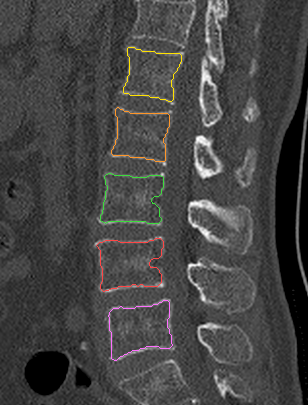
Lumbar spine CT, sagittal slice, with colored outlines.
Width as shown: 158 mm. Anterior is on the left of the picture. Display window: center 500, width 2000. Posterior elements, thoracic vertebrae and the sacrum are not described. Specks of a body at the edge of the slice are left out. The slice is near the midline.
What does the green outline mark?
The cancellous bone of the L3 vertebral body.
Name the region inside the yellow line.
The cancellous bone of the L1 vertebral body.
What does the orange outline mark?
The cancellous bone of the L2 vertebral body.
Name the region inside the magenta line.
The cancellous bone of the L5 vertebral body.
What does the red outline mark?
The cancellous bone of the L4 vertebral body. Trabecular attenuation at L4 is about 110 HU.